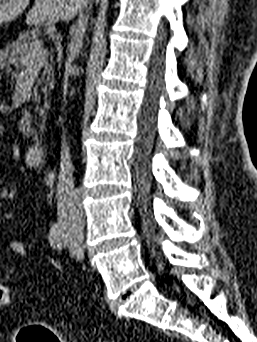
CT of the lumbar spine, sagittal slice.
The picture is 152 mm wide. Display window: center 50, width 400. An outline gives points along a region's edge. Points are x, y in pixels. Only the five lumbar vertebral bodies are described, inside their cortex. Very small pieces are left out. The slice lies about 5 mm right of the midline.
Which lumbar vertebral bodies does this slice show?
L1, L2, L3, L4 and L5.
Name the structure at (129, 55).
The L1 vertebral body.
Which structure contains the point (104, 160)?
The L3 vertebral body.
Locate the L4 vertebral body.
Outline 121,195 128,196 125,216 132,233 108,236 90,243 91,229 85,202 94,199 113,199.
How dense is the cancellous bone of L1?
Mean attenuation inside L1: about 150 HU.